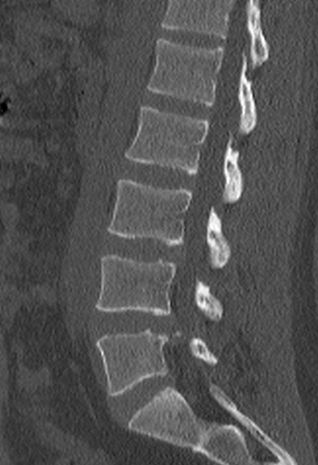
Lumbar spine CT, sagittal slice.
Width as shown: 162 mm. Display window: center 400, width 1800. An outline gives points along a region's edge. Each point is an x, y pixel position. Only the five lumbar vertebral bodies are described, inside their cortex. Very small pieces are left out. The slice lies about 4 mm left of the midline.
Findings: The slice shows the L1, L2, L3, L4 and L5 vertebral bodies. Trabecular attenuation: 190 HU at L1, 200 HU at L2, 180 HU at L3, 180 HU at L4 and 210 HU at L5. Inside its endplates, L4 is about 28 mm high at the front, 24 mm centrally and 24 mm at the back.
Position of the L1 body: outline 158,41 221,47 211,104 150,89 158,66.
The L2 body is at outline 143,107 205,120 204,137 190,148 198,155 194,170 129,158 141,129.
Position of the L3 body: outline 121,181 151,190 189,192 186,208 173,215 181,218 181,239 133,239 112,233.
L4 body: outline 107,257 170,266 167,310 105,310 99,306.
L5 body: outline 108,335 159,335 165,341 160,347 164,374 146,374 112,395 99,345.